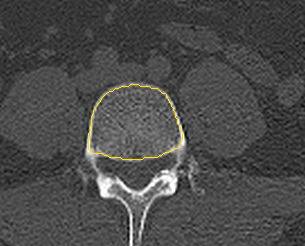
CT of the lumbar spine, transverse slice, with regions outlined in color.
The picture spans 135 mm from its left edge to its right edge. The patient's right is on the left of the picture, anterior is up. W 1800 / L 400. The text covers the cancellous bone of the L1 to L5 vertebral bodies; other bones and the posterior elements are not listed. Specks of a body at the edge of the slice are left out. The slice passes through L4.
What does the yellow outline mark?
The cancellous bone of the body of L4.